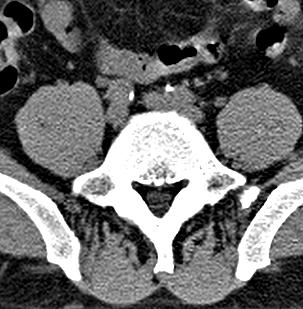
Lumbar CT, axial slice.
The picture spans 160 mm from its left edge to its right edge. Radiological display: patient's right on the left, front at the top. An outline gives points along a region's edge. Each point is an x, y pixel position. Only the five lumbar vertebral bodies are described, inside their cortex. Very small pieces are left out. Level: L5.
The slice cuts through the L5 vertebral body. Cross-sectional area of the cancellous bone of L5: about 14.0 cm².
The L5 vertebral body is at outline 156,116 175,118 191,129 213,158 212,169 200,177 184,175 160,183 123,179 110,172 109,158 127,129 138,120.